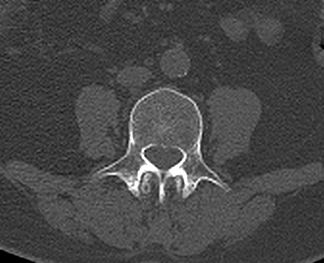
CT of the lumbar spine, transverse slice.
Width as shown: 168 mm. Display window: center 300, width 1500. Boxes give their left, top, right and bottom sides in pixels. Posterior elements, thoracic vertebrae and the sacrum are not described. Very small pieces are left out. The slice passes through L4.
The L4 vertebral body is shown. The cancellous bone of L4 covers about 9.0 cm² here. Trabecular attenuation at L4 is about 110 HU.
The body of L4 is at box left=131, top=90, right=201, bottom=154.